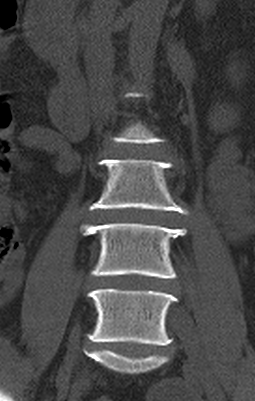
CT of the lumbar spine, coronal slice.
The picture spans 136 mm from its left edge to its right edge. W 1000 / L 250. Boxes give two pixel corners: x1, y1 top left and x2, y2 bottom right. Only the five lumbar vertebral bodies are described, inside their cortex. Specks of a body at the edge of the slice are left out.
The slice shows the L2, L3, L4 and L5 vertebral bodies.
The L2 body is at box x1=123 y1=134 x2=151 y2=141.
Position of the L3 body: box x1=101 y1=160 x2=174 y2=209.
The L4 body is at box x1=96 y1=226 x2=174 y2=276.
Position of the L5 body: box x1=93 y1=291 x2=171 y2=344.